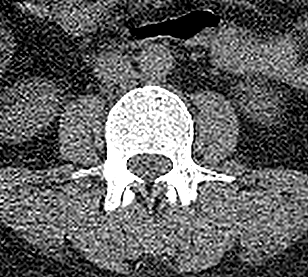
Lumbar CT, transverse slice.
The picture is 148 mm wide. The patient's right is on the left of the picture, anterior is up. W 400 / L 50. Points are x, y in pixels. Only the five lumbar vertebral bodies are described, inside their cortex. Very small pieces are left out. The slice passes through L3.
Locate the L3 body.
(154, 120).
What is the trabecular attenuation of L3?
Trabecular attenuation at L3 is about 230 HU.